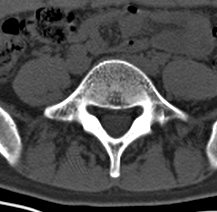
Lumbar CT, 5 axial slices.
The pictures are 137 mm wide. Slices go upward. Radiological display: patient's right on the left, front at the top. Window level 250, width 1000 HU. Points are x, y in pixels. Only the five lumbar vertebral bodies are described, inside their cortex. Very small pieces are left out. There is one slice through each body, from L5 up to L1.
Image 1, axial: L5 vertebral body at (117, 84).
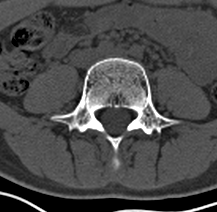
Image 2, axial: L4 vertebral body at (114, 82).
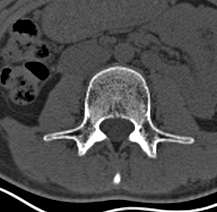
Image 3, axial: L3 vertebral body at (116, 92).
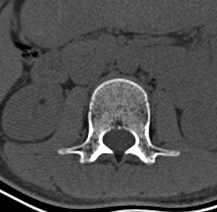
Image 4, axial: L2 vertebral body at (121, 103).
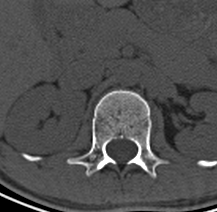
Image 5, axial: L1 vertebral body at (121, 114).
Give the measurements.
Summary: The cancellous bone measures about 190 HU at L1, 200 HU at L2, 200 HU at L3, 200 HU at L4 and 240 HU at L5.